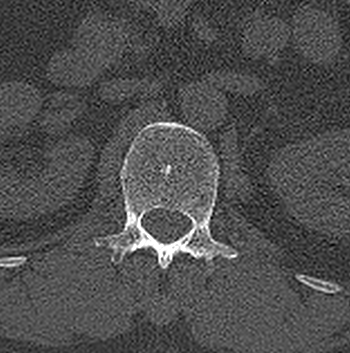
CT of the lumbar spine, axial slice.
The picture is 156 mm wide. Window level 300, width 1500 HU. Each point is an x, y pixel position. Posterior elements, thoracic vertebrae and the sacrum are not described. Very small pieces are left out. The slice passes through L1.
- The slice cuts through the L1 vertebral body.
- Here it is about 41 mm across and 43 mm from front to back.
- Mean attenuation inside L1: about 140 HU.
The L1 vertebral body is at (167, 165).